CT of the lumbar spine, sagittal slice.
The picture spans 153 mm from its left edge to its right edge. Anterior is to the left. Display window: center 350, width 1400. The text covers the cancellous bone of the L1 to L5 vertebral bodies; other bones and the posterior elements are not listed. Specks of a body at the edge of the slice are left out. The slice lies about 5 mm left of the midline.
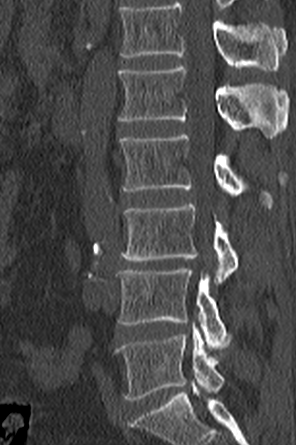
Findings: The slice shows the L1, L2, L3, L4 and L5 vertebral bodies. Trabecular attenuation: 110 HU at L1, 110 HU at L2, 120 HU at L3, 110 HU at L4 and 130 HU at L5. The angle between the upper endplate of L1 and the lower endplate of L5 is about 15°.